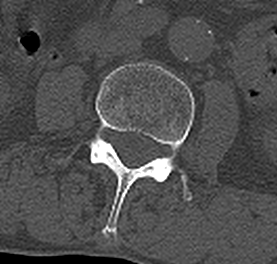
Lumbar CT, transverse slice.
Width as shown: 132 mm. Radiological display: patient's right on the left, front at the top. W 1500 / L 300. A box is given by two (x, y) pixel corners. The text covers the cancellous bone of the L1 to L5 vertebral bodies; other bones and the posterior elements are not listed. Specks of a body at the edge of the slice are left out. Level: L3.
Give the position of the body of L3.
Box (98, 65)-(192, 143).
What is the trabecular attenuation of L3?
The cancellous bone of L3 measures about 80 HU.